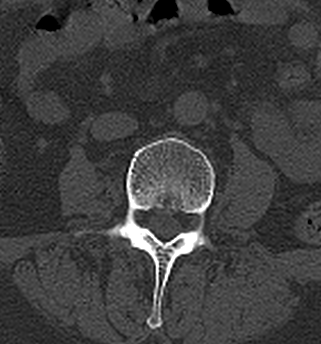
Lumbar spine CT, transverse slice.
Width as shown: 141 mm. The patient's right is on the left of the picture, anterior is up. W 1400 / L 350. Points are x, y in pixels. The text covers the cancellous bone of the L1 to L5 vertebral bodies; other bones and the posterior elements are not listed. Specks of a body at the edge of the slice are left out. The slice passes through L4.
Findings: The L4 vertebral body is shown. Here it is about 35 mm across and 30 mm from front to back. The cancellous bone of L4 measures about 170 HU.
Position of the L4 body: (171, 173).